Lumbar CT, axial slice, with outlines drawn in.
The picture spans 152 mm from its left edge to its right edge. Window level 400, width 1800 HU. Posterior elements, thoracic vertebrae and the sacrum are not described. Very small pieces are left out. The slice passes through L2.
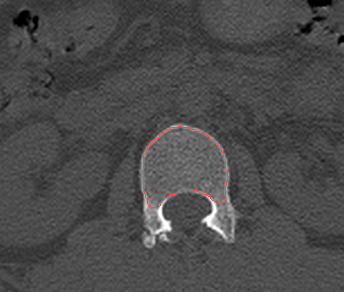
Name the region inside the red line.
The L2 body. The cancellous bone of L2 measures about 210 HU.